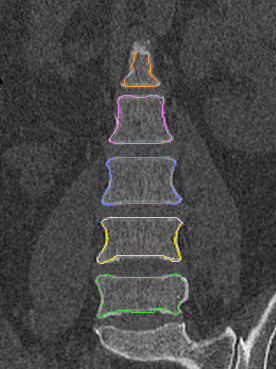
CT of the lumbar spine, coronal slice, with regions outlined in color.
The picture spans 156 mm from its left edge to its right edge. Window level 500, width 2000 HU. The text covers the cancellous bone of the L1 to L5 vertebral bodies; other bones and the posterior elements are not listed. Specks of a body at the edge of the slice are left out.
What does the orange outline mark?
The L1 body.
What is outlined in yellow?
The cancellous bone of the L4 body. The cancellous bone of L4 measures about 220 HU.
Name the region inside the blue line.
The cancellous bone of the L3 body. Trabecular attenuation at L3 is about 210 HU.
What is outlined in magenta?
The L2 body.
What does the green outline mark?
The L5 body.